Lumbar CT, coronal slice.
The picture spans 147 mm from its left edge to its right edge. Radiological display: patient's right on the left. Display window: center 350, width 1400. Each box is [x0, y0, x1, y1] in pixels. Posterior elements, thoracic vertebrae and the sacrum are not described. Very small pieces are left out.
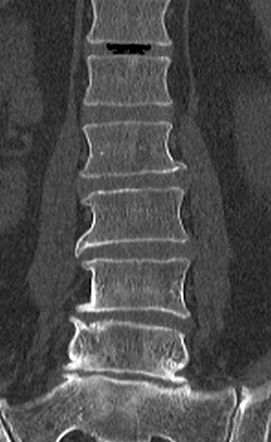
Lumbar vertebral bodies on this slice: L1, L2, L3, L4 and L5.
L1 vertebral body: box [86, 56, 169, 104].
L2 vertebral body: box [84, 123, 178, 178].
Position of the L3 vertebral body: box [83, 189, 185, 244].
Position of the L4 vertebral body: box [86, 259, 189, 316].
L5 vertebral body: box [75, 323, 185, 377].